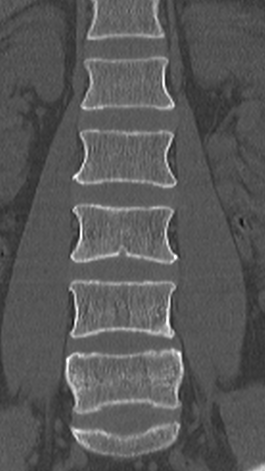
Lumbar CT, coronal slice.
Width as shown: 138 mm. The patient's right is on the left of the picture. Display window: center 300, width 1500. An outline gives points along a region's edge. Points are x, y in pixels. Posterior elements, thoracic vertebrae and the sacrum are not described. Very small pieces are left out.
- The slice cuts through L1, L2, L3, L4 and L5.
L1 body: outline (89, 59) (165, 59) (162, 84) (170, 106) (101, 105) (87, 109) (84, 105) (93, 83) (86, 63).
The L2 body is at outline (83, 132) (168, 132) (170, 138) (165, 161) (174, 184) (166, 186) (157, 182) (133, 180) (79, 182) (78, 175) (88, 157).
L3 body: outline (78, 205) (112, 212) (168, 209) (165, 239) (172, 261) (146, 259) (126, 251) (77, 262) (73, 253) (82, 239).
The L4 body is at outline (73, 282) (170, 282) (167, 326) (171, 334) (141, 328) (101, 328) (75, 336) (78, 303).
Position of the L5 body: outline (167, 351) (180, 357) (176, 406) (126, 399) (76, 410) (78, 396) (69, 378) (70, 358).